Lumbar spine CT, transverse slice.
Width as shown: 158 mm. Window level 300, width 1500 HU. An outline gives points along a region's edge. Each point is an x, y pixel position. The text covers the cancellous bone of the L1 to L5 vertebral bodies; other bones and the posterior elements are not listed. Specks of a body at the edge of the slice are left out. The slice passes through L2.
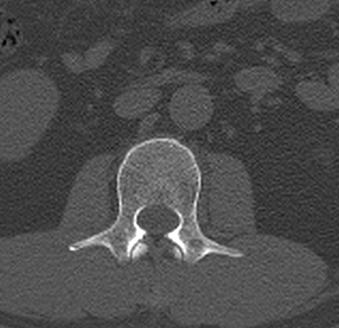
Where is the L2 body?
Outline 153,141 173,141 193,158 199,185 189,219 161,199 130,216 121,212 123,165 135,148.
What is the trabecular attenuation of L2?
Trabecular attenuation at L2 is about 180 HU.